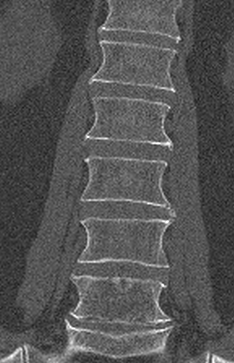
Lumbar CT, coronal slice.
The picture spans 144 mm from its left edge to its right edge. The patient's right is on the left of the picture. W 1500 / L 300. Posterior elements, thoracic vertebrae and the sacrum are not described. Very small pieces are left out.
Findings: The slice cuts through L1, L2, L3, L4 and L5. The cancellous bone measures about 120 HU at L1, 120 HU at L2, 100 HU at L3, 90 HU at L4 and 90 HU at L5.